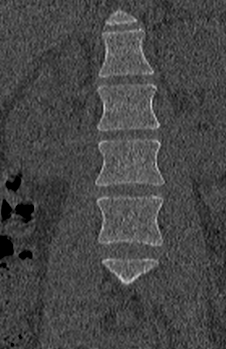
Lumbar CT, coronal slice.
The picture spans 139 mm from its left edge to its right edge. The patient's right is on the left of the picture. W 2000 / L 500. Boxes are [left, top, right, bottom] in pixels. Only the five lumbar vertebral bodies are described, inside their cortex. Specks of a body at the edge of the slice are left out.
L1 vertebral body: box [102, 30, 152, 76].
Position of the L2 vertebral body: box [99, 85, 157, 131].
L3 vertebral body: box [97, 139, 163, 186].
L4 vertebral body: box [98, 197, 162, 245].
The L5 vertebral body is at box [105, 259, 157, 282].
Findings: The slice shows the L1, L2, L3, L4 and L5 vertebral bodies. Trabecular attenuation: 210 HU at L1, 210 HU at L2, 220 HU at L3 and 190 HU at L4.